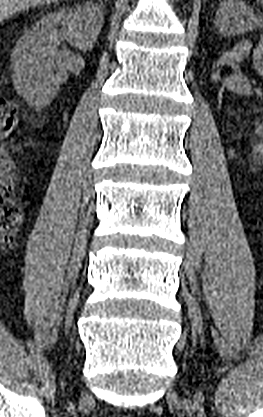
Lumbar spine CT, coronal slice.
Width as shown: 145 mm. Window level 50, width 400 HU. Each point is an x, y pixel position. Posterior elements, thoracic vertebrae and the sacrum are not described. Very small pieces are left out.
Findings: Lumbar vertebral bodies on this slice: L1, L2, L3, L4 and L5.
The body of L1 is at (144, 71).
Position of the body of L2: (145, 137).
Position of the body of L3: (159, 214).
Position of the body of L4: (117, 273).
Position of the body of L5: (127, 342).